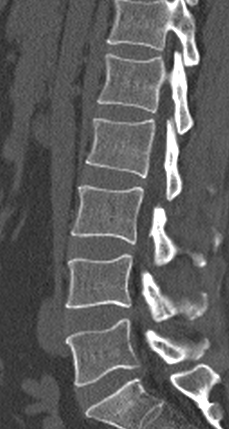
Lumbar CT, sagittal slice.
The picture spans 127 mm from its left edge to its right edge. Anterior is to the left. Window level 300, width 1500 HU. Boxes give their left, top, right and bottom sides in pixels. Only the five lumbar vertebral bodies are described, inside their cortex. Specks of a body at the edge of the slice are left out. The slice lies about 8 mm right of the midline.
- The slice shows the L1, L2, L3, L4 and L5 vertebral bodies.
- Trabecular attenuation: 160 HU at L1, 180 HU at L2, 160 HU at L3, 140 HU at L4 and 140 HU at L5.
Position of the L1 body: box left=100, top=56, right=162, bottom=111.
L2 body: box left=89, top=120, right=152, bottom=174.
L3 body: box left=74, top=187, right=141, bottom=241.
Position of the L4 body: box left=68, top=257, right=129, bottom=307.
L5 body: box left=68, top=320, right=133, bottom=385.